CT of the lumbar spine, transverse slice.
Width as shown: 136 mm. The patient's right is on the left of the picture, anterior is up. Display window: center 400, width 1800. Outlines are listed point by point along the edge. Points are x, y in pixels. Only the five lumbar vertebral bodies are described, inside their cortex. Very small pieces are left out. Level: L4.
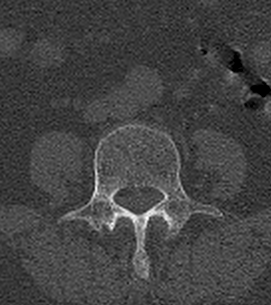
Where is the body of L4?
Outline 125,127 153,129 171,141 179,157 178,193 135,183 118,187 110,195 99,192 97,151 111,133.
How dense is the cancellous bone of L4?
Trabecular attenuation at L4 is about 80 HU.